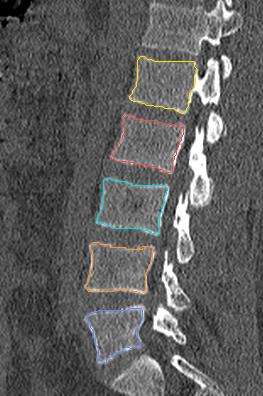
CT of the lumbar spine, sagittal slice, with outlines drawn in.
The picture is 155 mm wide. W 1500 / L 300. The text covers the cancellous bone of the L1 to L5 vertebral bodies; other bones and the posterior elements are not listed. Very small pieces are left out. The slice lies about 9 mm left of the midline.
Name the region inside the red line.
The body of L2.
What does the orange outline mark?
The cancellous bone of the body of L4. Trabecular attenuation at L4 is about 180 HU.
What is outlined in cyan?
The cancellous bone of the body of L3.
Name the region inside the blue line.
The body of L5. The cancellous bone of L5 measures about 230 HU.
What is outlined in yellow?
The cancellous bone of the body of L1. Trabecular attenuation at L1 is about 200 HU.